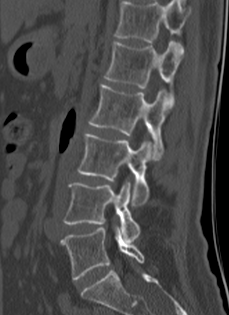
Lumbar spine CT, 5 sagittal slices.
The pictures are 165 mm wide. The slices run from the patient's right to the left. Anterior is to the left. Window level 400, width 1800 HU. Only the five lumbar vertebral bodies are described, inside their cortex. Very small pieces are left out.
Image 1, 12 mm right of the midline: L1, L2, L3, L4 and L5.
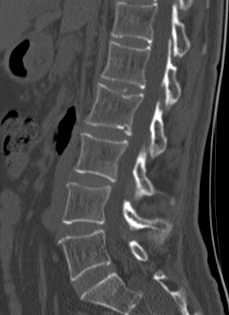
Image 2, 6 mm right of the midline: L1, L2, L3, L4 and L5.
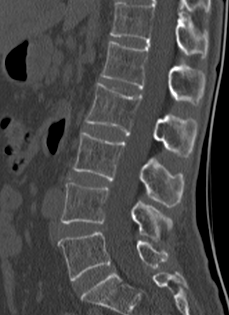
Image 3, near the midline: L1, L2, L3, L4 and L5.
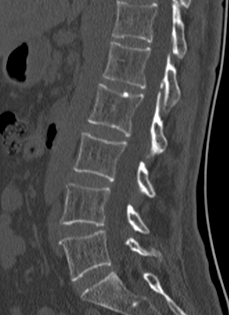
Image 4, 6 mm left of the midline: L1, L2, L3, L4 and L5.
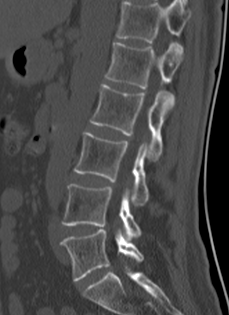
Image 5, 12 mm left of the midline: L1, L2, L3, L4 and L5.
The cancellous bone measures about 60 HU at L1, 60 HU at L2, 60 HU at L3, 70 HU at L4 and 70 HU at L5. Lordosis from the top of L1 to the bottom of L5 measures about 30°. Heights of L5 within the cortex: about 29 mm anterior, 21 mm central, 23 mm posterior. Inside its endplates, L1 is about 24 mm high at the front, 23 mm centrally and 25 mm at the back.